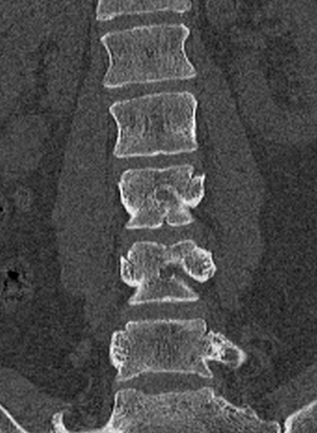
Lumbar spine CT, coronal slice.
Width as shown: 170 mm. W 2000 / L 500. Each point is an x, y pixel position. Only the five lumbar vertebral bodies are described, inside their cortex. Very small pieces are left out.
Lumbar vertebral bodies on this slice: L1, L2, L3, L4 and L5. Trabecular attenuation: 220 HU at L1, 240 HU at L2, 260 HU at L3, 270 HU at L4 and 190 HU at L5.
The L1 vertebral body is at (131, 63).
Position of the L2 vertebral body: (136, 139).
The L3 vertebral body appears in 2 pieces: (138, 184); (180, 219).
The L4 vertebral body appears in 3 pieces: (139, 265); (154, 290); (195, 263).
L5 vertebral body: (178, 345).